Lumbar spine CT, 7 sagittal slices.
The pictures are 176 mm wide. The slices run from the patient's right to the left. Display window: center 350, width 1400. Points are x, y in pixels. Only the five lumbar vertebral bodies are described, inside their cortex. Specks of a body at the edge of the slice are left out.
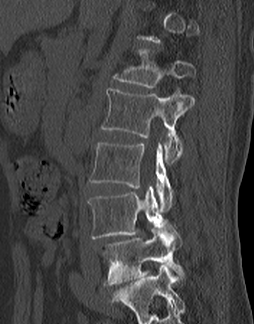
Image 1, 12 mm right of the midline: L1 body at (144, 76); L2 body at (128, 113); L3 body at (115, 164); L4 body at (113, 214); L5 body at (130, 253).
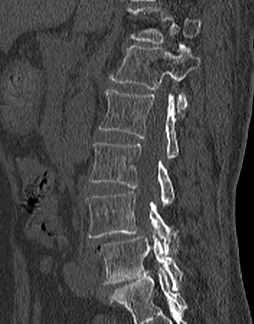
Image 2, 8 mm right of the midline: L1 body at (143, 66); L2 body at (126, 113); L3 body at (112, 162); L4 body at (109, 213); L5 body at (122, 259).
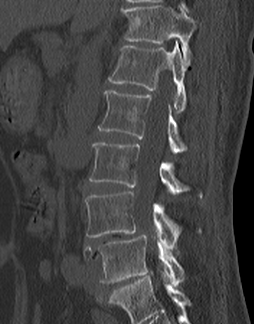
Image 3, 4 mm right of the midline: L1 body at (137, 66); L2 body at (124, 113); L3 body at (111, 166); L4 body at (106, 214); L5 body at (124, 258).
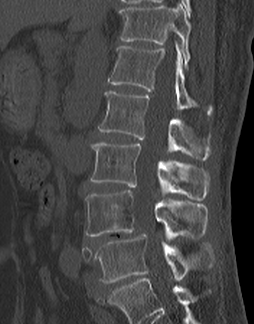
Image 4, near the midline: L1 body at (136, 66); L2 body at (125, 113); L3 body at (115, 164); L4 body at (104, 210); L5 body at (119, 258).
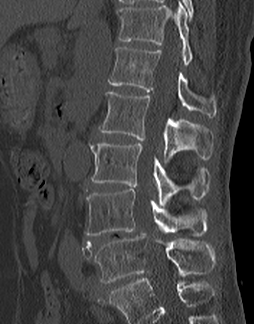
Image 5, 4 mm left of the midline: L1 body at (134, 67); L2 body at (126, 114); L3 body at (115, 164); L4 body at (108, 210); L5 body at (116, 258).
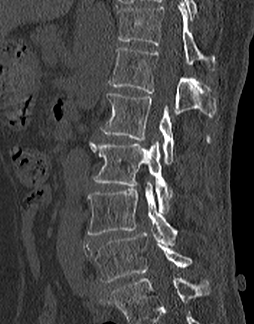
Image 6, 8 mm left of the midline: L1 body at (134, 67); L2 body at (130, 113); L3 body at (121, 162); L4 body at (110, 210); L5 body at (119, 257).
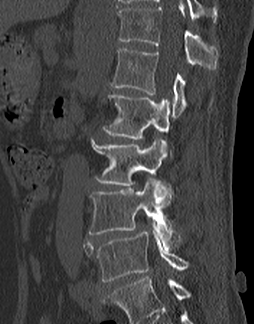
Image 7, 12 mm left of the midline: L1 body at (136, 69); L2 body at (136, 112); L3 body at (125, 158); L4 body at (114, 210); L5 body at (119, 257).
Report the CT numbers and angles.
Summary: The cancellous bone measures about 100 HU at L1, 80 HU at L2, 80 HU at L3, 80 HU at L4 and 100 HU at L5. The angle between the upper endplate of L1 and the lower endplate of L5 is about 25°. Inside its endplates, L2 is about 28 mm high at the front, 24 mm centrally and 28 mm at the back. Inside its endplates, L1 is about 26 mm high at the front, 24 mm centrally and 27 mm at the back.